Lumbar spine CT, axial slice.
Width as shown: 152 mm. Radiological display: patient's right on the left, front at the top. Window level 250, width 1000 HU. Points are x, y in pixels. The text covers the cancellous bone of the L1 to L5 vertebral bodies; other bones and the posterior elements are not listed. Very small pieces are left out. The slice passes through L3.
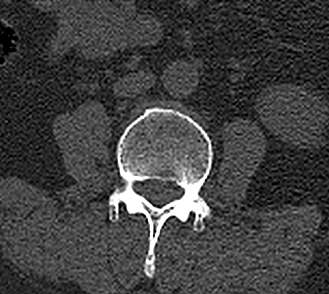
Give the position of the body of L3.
(163, 143).
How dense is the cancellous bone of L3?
Trabecular attenuation at L3 is about 150 HU.